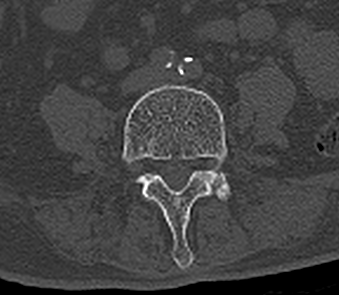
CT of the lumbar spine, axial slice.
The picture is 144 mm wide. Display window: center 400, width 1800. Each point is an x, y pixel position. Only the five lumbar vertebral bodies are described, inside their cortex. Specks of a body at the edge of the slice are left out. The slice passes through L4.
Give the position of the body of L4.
(169, 115).
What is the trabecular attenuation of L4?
Trabecular attenuation at L4 is about 90 HU.